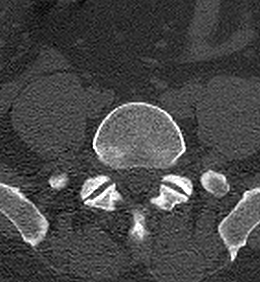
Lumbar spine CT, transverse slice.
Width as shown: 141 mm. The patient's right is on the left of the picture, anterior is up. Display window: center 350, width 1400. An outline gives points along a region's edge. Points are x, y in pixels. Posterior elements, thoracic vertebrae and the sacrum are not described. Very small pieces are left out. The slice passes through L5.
The slice cuts through the L5 vertebral body. Cross-sectional area of the cancellous bone of L5: about 12.4 cm². The cancellous bone of L5 measures about 270 HU.
{"L5 vertebral body": "outline 130,103 156,107 175,123 185,149 170,164 113,166 96,151 94,141 104,121"}